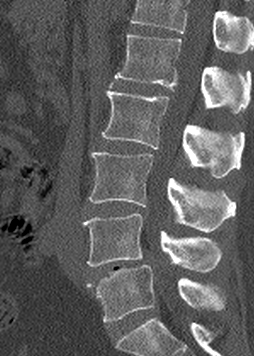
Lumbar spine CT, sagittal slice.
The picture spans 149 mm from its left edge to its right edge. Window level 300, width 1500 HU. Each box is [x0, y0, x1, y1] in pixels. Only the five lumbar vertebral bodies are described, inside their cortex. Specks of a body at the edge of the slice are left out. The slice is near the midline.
Findings: The slice cuts through L1, L2, L3, L4 and L5. The cancellous bone measures about 170 HU at L1, 180 HU at L2, 170 HU at L3, 180 HU at L4 and 210 HU at L5.
The body of L1 is at box [120, 35, 180, 85].
Position of the body of L2: box [105, 93, 166, 147].
The body of L3 is at box [91, 154, 151, 204].
The body of L4 is at box [88, 216, 141, 266].
Position of the body of L5: box [98, 267, 153, 322].